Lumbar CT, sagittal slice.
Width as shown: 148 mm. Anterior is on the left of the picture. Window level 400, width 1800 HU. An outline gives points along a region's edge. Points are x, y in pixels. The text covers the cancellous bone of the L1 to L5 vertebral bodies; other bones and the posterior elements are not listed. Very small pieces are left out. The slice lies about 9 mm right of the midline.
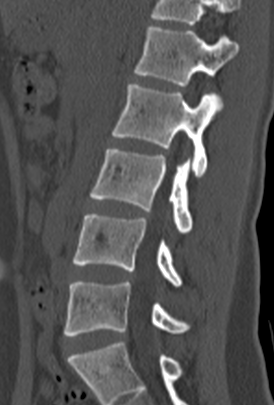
Lumbar vertebral bodies on this slice: L1, L2, L3, L4 and L5. Trabecular attenuation: 240 HU at L1, 260 HU at L2, 280 HU at L3, 240 HU at L4 and 250 HU at L5.
{"L1 vertebral body": "outline 150,27 188,31 197,38 199,51 186,84 139,72 149,46", "L2 vertebral body": "outline 133,84 143,90 177,92 181,96 186,112 167,146 139,136 114,134 129,107", "L3 vertebral body": "outline 109,149 114,149 116,153 162,157 162,171 157,186 153,188 148,209 135,201 94,197 107,166", "L4 vertebral body": "outline 89,214 95,218 144,220 132,269 114,262 77,260", "L5 vertebral body": "outline 72,284 127,284 123,329 89,329 68,336"}